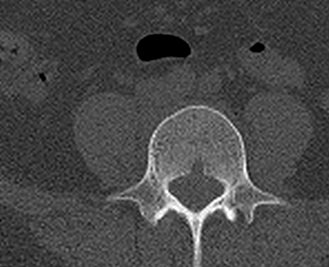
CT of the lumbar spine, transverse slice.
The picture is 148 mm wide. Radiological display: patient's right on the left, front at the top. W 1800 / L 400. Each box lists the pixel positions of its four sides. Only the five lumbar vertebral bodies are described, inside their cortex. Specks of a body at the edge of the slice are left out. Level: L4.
L4 body: box left=150, top=108, right=246, bottom=188.
The slice cuts through the L4 vertebral body. The cancellous bone of L4 covers about 10.7 cm² here. The cancellous bone of L4 measures about 230 HU.